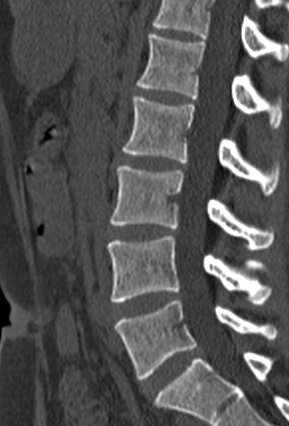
Lumbar spine CT, sagittal slice.
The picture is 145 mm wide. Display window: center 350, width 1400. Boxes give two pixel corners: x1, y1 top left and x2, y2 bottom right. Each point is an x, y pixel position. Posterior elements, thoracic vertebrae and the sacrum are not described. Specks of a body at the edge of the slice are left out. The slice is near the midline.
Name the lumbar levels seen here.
L1, L2, L3, L4 and L5.
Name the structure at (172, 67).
The L1 body.
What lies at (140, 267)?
The L4 body.
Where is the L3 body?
Box x1=113 y1=168 x2=181 y2=226.
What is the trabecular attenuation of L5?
The cancellous bone of L5 measures about 260 HU.